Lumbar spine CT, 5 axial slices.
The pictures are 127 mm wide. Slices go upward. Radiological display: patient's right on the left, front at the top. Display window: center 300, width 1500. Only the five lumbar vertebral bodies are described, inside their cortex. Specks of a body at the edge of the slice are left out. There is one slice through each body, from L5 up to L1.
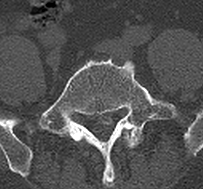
Image 1, axial: L5, about 120 HU.
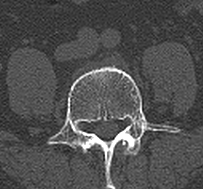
Image 2, axial: L4, about 100 HU.
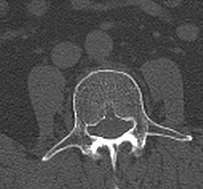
Image 3, axial: L3, about 100 HU.
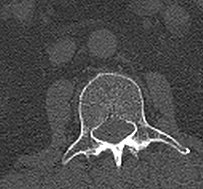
Image 4, axial: L2, about 110 HU.
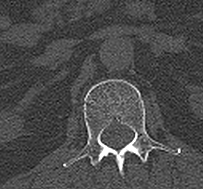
Image 5, axial: L1, about 130 HU.
Trabecular attenuation: 110 HU at L1, 100 HU at L2, 90 HU at L3, 110 HU at L4 and 100 HU at L5.